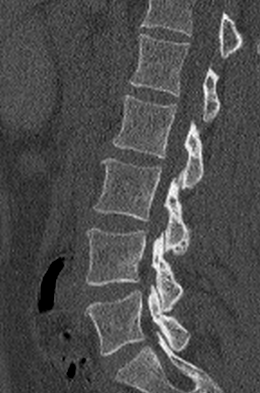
CT of the lumbar spine, sagittal slice.
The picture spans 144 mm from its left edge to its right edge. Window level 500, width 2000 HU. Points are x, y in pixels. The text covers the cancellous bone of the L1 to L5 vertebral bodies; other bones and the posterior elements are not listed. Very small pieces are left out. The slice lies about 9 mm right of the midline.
The slice shows the L1, L2, L3, L4 and L5 vertebral bodies. Trabecular attenuation: 180 HU at L1, 200 HU at L2, 180 HU at L3, 200 HU at L4 and 210 HU at L5.
L1 body: (159, 64).
L2 body: (145, 125).
The L3 body is at (129, 189).
L4 body: (112, 257).
Position of the L5 body: (117, 322).